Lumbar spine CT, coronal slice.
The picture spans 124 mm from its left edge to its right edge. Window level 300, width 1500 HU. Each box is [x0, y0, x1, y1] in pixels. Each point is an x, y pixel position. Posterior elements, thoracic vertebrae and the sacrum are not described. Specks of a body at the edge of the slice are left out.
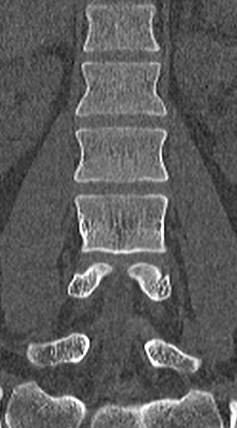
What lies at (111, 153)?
The body of L2.
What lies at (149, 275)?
The body of L4.
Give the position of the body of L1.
Box [78, 64, 163, 114].
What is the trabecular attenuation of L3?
Mean attenuation inside L3: about 230 HU.